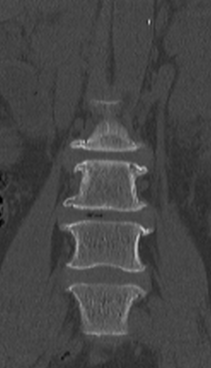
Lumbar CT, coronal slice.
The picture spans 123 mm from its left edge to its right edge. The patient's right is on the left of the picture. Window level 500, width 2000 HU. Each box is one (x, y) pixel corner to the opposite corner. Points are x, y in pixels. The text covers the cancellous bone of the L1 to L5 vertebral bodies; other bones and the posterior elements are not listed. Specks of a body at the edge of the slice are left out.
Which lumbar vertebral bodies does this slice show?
L2, L3, L4 and L5.
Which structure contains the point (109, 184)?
The body of L3.
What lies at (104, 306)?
The body of L5.
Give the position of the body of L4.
Box (66, 222) to (142, 272).
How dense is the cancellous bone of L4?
The cancellous bone of L4 measures about 140 HU.